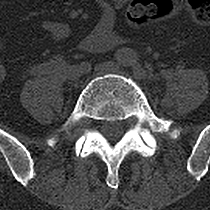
Lumbar CT, 5 axial slices.
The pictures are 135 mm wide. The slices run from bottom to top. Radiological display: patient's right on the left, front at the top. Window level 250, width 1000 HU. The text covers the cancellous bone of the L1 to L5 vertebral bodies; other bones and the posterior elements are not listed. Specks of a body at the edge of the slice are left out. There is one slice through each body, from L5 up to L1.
Image 1, axial: L5, about 210 HU.
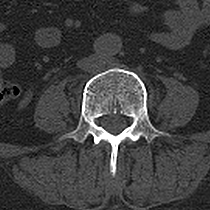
Image 2, axial: L4, about 180 HU.
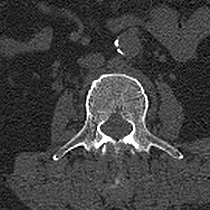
Image 3, axial: L3, about 180 HU.
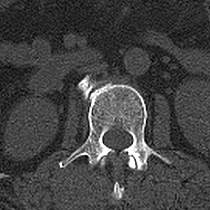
Image 4, axial: L2, about 190 HU.
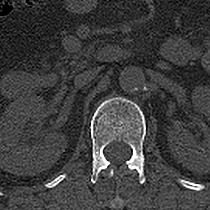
Image 5, axial: L1, about 180 HU.
Summary: The cancellous bone measures about 160 HU at L1, 170 HU at L2, 170 HU at L3, 160 HU at L4 and 200 HU at L5.